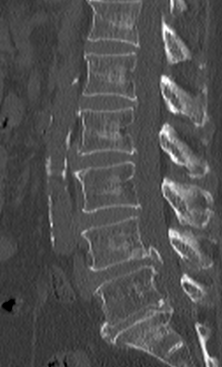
Lumbar CT, sagittal slice.
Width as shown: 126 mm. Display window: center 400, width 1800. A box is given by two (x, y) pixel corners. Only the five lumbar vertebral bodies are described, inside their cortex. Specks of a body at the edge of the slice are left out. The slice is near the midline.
Lumbar vertebral bodies on this slice: L1, L2, L3, L4 and L5. Trabecular attenuation: 150 HU at L1, 130 HU at L2, 100 HU at L3, 110 HU at L4 and 60 HU at L5. Lordosis from the top of L1 to the bottom of L5 measures about 20°.
{"L1 vertebral body": "box (84, 53)-(134, 99)", "L2 vertebral body": "box (79, 109)-(132, 153)", "L3 vertebral body": "box (79, 163)-(137, 213)", "L4 vertebral body": "box (85, 218)-(143, 271)", "L5 vertebral body": "box (99, 267)-(160, 325)"}